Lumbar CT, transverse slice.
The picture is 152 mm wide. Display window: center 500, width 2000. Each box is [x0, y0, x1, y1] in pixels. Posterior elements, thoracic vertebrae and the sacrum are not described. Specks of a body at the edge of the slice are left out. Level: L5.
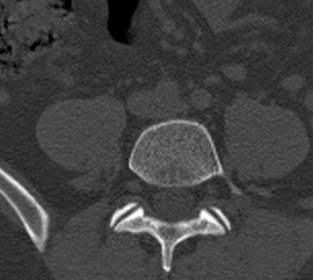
{"body of L5": "box [132, 123, 219, 184]"}
The L5 vertebral body is shown. It measures about 42 mm across and 30 mm from front to back on this slice.